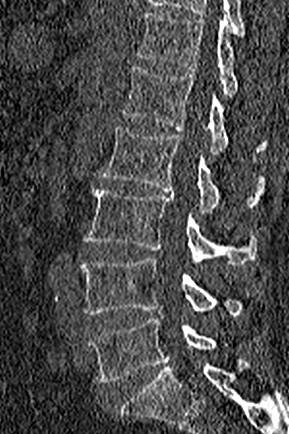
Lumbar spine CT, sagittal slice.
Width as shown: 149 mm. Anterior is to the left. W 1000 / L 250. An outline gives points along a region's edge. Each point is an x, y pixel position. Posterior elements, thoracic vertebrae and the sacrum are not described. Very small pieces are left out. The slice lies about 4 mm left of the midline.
{"L1 vertebral body": "outline (135, 69) (164, 79) (191, 79) (181, 127) (153, 118) (130, 118) (125, 113) (133, 93)", "L2 vertebral body": "outline (118, 129) (150, 139) (176, 138) (168, 165) (168, 189) (106, 175) (117, 159), leaving out outline (140, 155) (143, 158) (142, 164) (137, 163) (136, 156)", "L3 vertebral body": "outline (104, 190) (135, 199) (165, 199) (160, 218) (150, 218) (148, 222) (156, 230) (158, 249) (134, 241) (90, 240) (104, 207)", "L4 vertebral body": "outline (145, 260) (155, 263) (150, 287) (156, 309) (127, 306) (87, 313) (89, 308) (89, 273) (85, 264) (140, 263)", "L5 vertebral body": "outline (152, 320) (156, 321) (156, 346) (166, 361) (145, 363) (121, 377) (105, 379) (98, 349) (92, 341) (106, 332) (134, 330)"}
Lumbar vertebral bodies on this slice: L1, L2, L3, L4 and L5. The cancellous bone measures about 80 HU at L1, 90 HU at L2, 80 HU at L3, 90 HU at L4 and 90 HU at L5. Inside its endplates, L4 is about 25 mm high at the front, 21 mm centrally and 25 mm at the back.